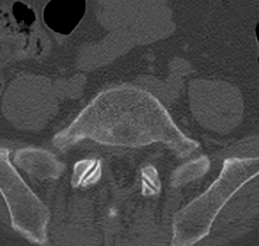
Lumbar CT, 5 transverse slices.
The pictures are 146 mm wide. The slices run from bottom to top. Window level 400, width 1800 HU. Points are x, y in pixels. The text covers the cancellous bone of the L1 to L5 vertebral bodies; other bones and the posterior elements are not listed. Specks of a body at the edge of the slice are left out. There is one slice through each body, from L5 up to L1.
Image 1, axial: L5 vertebral body at (128, 116).
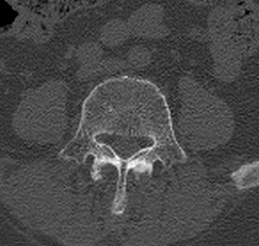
Image 2, axial: L4 vertebral body at (124, 105).
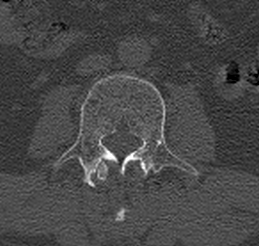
Image 3, axial: L3 vertebral body at (120, 99).
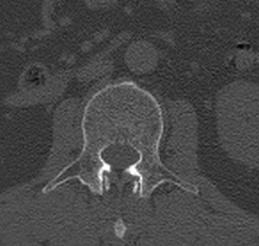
Image 4, axial: L2 vertebral body at (120, 113).
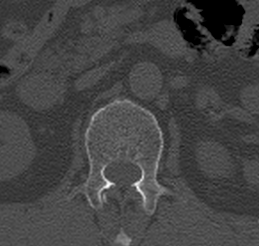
Image 5, axial: L1 vertebral body at (122, 130).
Summary: The cancellous bone measures about 110 HU at L1, 100 HU at L2, 100 HU at L3, 100 HU at L4 and 120 HU at L5.